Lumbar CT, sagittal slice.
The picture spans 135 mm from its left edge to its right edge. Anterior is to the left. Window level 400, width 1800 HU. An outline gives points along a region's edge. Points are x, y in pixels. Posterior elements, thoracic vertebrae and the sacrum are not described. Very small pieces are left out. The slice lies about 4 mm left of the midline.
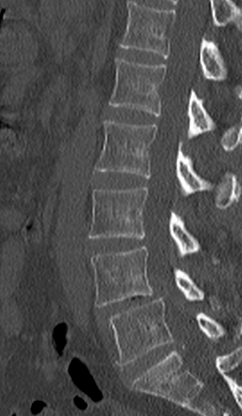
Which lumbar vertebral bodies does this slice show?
L1, L2, L3, L4 and L5.
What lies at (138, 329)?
The L5 vertebral body.
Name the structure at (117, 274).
The L4 vertebral body.
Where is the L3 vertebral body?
Outline (134, 189) (145, 190) (145, 199) (138, 212) (141, 238) (124, 235) (91, 238) (95, 191).
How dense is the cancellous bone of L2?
Mean attenuation inside L2: about 140 HU.
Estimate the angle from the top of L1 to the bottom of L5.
Lordosis from the top of L1 to the bottom of L5 measures about 35°.